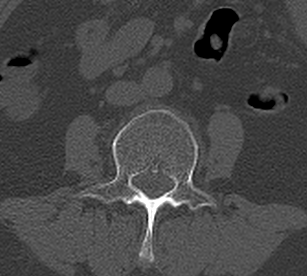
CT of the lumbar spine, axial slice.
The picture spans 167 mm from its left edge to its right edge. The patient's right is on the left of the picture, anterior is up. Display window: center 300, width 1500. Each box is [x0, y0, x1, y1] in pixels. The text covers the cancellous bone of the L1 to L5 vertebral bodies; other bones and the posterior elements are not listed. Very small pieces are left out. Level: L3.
Position of the L3 vertebral body: box [115, 113, 195, 184].
The slice cuts through the L3 vertebral body. Cross-sectional area of the cancellous bone of L3: about 12.1 cm². Mean attenuation inside L3: about 70 HU.